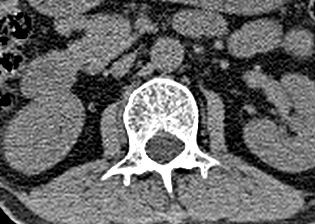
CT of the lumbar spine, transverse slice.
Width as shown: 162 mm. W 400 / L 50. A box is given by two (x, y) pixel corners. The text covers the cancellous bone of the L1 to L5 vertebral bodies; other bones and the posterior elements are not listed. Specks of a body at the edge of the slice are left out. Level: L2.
- The L2 vertebral body is shown.
- Cross-sectional area of the cancellous bone of L2: about 8.3 cm².
The L2 vertebral body is at box (126, 81)-(196, 144).